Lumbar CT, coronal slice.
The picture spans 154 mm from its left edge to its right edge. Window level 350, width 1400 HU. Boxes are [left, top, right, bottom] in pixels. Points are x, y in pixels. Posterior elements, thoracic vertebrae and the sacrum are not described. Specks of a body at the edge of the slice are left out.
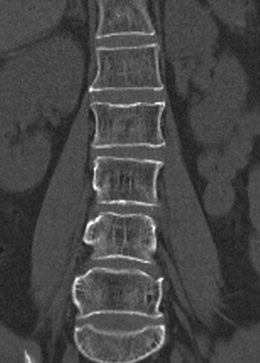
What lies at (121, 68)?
The body of L1.
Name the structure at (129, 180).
The body of L3.
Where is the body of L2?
Box [93, 103, 163, 146].
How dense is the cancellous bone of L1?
Trabecular attenuation at L1 is about 80 HU.